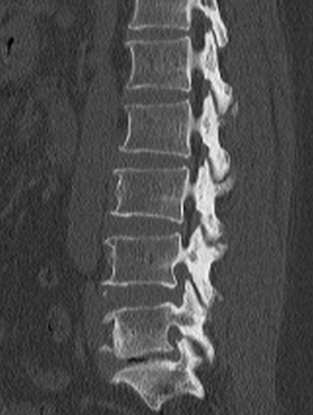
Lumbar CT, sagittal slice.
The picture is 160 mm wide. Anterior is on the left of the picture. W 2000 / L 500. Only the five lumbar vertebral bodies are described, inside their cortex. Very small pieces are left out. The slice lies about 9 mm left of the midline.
Lumbar vertebral bodies on this slice: L1, L2, L3, L4 and L5. Trabecular attenuation: 170 HU at L1, 170 HU at L2, 160 HU at L3, 140 HU at L4 and 230 HU at L5.